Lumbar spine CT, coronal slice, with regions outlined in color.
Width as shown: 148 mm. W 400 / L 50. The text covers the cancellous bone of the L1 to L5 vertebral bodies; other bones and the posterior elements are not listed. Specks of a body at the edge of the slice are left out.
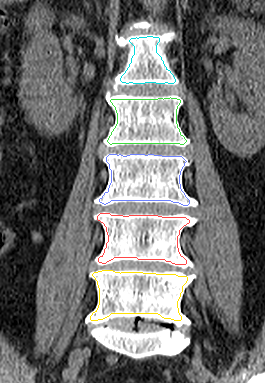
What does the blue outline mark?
The cancellous bone of the body of L3. Trabecular attenuation at L3 is about 190 HU.
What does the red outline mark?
The body of L4.
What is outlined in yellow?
The cancellous bone of the body of L5.
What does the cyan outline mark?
The body of L1. Mean attenuation inside L1: about 120 HU.
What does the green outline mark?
The body of L2.